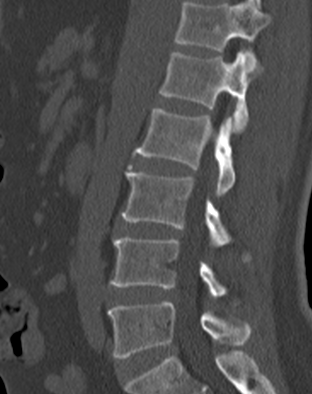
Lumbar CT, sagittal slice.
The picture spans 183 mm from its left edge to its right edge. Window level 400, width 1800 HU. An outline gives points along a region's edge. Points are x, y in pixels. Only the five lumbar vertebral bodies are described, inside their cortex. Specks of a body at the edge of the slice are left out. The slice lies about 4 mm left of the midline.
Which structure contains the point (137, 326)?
The L5 body.
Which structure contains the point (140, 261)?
The L4 body.
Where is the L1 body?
Outline (175, 54) (193, 59) (219, 59) (222, 62) (225, 71) (211, 107) (199, 100) (161, 93) (168, 80).
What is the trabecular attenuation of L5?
Trabecular attenuation at L5 is about 160 HU.